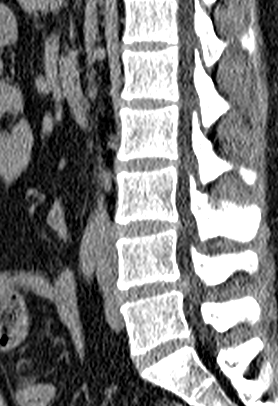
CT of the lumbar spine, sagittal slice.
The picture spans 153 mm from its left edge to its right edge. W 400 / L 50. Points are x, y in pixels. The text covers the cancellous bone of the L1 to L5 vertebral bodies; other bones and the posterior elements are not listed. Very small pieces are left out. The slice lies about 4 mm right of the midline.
The slice cuts through L1, L2, L3, L4 and L5. Trabecular attenuation: 220 HU at L1, 220 HU at L2, 190 HU at L3, 170 HU at L4 and 200 HU at L5.
L1 vertebral body: (150, 75).
L2 vertebral body: (147, 134).
The L3 vertebral body is at (144, 195).
The L4 vertebral body is at (142, 258).
L5 vertebral body: (152, 320).